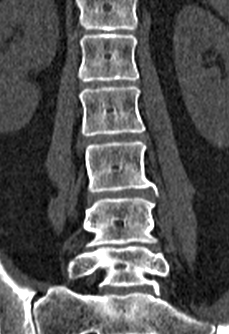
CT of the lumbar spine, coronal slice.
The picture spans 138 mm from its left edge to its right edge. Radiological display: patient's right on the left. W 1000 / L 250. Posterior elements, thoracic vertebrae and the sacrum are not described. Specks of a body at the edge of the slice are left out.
The slice cuts through L1, L2, L3, L4 and L5. Trabecular attenuation: 200 HU at L1, 200 HU at L2, 200 HU at L3 and 250 HU at L4.